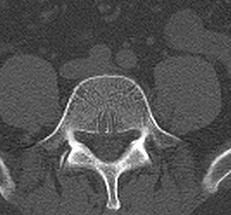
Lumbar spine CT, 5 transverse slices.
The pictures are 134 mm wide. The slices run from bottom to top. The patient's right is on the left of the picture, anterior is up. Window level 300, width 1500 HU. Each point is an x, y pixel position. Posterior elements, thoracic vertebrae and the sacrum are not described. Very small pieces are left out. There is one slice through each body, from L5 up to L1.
Image 1, axial: body of L5 at (108, 103).
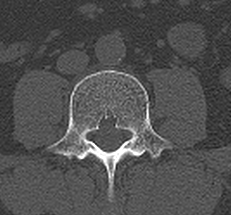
Image 2, axial: body of L4 at (109, 94).
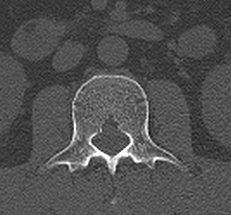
Image 3, axial: body of L3 at (115, 97).
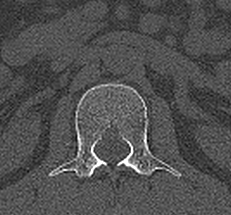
Image 4, axial: body of L2 at (105, 105).
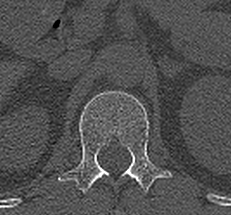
Image 5, axial: body of L1 at (112, 115).
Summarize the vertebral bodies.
Trabecular attenuation: 140 HU at L1, 130 HU at L2, 130 HU at L3, 130 HU at L4 and 140 HU at L5.